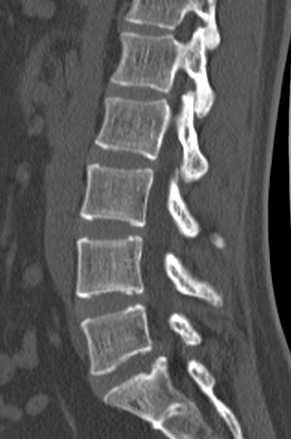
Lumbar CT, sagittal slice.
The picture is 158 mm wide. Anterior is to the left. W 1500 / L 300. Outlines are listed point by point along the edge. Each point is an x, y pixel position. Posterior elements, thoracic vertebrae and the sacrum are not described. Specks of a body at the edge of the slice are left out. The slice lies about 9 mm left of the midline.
The slice cuts through L1, L2, L3, L4 and L5.
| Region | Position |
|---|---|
| body of L1 | outline 127,36 169,36 176,42 178,58 166,91 114,81 125,60 |
| body of L2 | outline 109,99 119,103 164,103 166,118 156,154 110,149 98,143 108,121 |
| body of L3 | outline 91,167 151,172 149,187 143,193 142,222 129,217 84,216 |
| body of L4 | outline 133,239 140,243 139,256 132,262 140,277 139,291 79,292 81,241 |
| body of L5 | outline 132,309 143,311 143,326 150,349 132,351 108,370 92,373 93,354 86,329 87,321 90,318 124,314 |